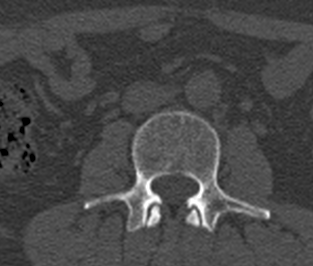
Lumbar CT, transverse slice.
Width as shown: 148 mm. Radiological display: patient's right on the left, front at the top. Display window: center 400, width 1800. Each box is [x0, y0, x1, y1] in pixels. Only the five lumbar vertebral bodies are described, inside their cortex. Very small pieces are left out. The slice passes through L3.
The L3 vertebral body is shown. The cancellous bone of L3 covers about 9.6 cm² here.
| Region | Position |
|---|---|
| body of L3 | box [136, 115, 217, 181] |